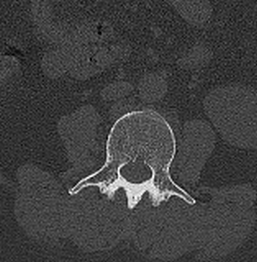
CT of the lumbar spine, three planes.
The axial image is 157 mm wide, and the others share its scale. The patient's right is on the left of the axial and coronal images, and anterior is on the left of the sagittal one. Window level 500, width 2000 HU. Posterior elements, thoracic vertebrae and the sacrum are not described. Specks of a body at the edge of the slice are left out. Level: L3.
Image 1, axial: L3, about 160 HU.
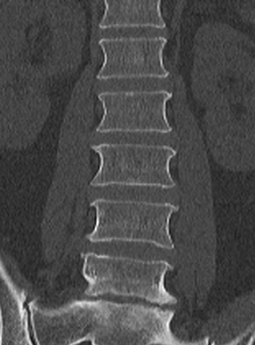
Image 2, coronal: L1, L2, L3, L4 and L5.
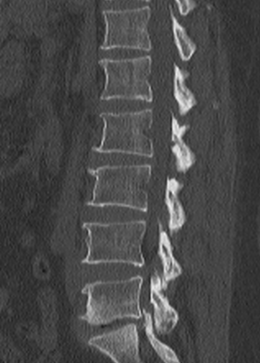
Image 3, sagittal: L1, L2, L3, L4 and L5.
The cancellous bone measures about 170 HU at L1, 160 HU at L2, 150 HU at L3, 150 HU at L4 and 220 HU at L5. The angle between the upper endplate of L1 and the lower endplate of L5 is under 10°. Inside its endplates, L5 is about 20 mm high at the front, 21 mm centrally and 24 mm at the back. Heights of L2 within the cortex: about 24 mm anterior, 21 mm central, 27 mm posterior.